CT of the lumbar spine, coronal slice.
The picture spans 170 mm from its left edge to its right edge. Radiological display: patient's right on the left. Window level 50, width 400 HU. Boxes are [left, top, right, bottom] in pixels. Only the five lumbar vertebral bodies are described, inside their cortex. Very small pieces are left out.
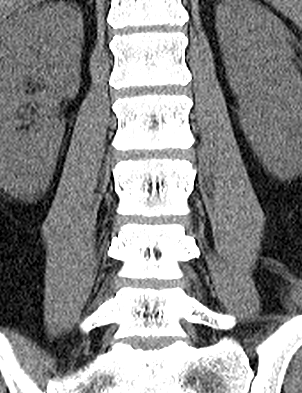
The slice shows the L1, L2, L3, L4 and L5 vertebral bodies. The cancellous bone of L5 measures about 240 HU.
The L1 vertebral body is at box [112, 33, 188, 87].
Position of the L2 vertebral body: box [115, 95, 191, 148].
The L3 vertebral body is at box [116, 161, 193, 213].
The L4 vertebral body appears in 3 pieces: box [114, 226, 151, 258]; box [125, 260, 174, 275]; box [156, 227, 195, 256].
L5 vertebral body: box [104, 291, 202, 335].